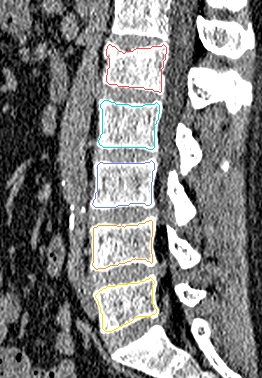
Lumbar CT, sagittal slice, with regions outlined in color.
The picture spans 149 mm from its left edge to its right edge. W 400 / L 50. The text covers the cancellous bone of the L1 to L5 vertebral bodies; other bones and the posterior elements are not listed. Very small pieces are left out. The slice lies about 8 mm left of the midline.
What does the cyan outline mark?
The cancellous bone of the L2 body. The cancellous bone of L2 measures about 160 HU.
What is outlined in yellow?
The L5 body.
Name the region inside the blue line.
The cancellous bone of the L3 body.
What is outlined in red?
The L1 body. Trabecular attenuation at L1 is about 210 HU.
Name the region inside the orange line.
The cancellous bone of the L4 body. Mean attenuation inside L4: about 160 HU.